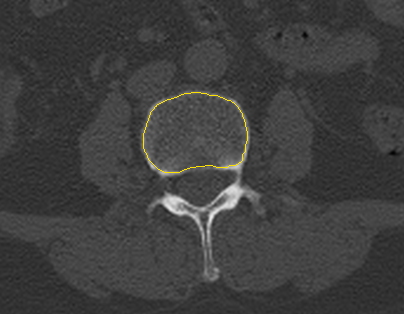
CT of the lumbar spine, transverse slice, with outlines drawn in.
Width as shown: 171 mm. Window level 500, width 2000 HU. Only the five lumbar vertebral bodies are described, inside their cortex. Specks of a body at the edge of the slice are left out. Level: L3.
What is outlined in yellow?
The L3 body. Mean attenuation inside L3: about 100 HU.